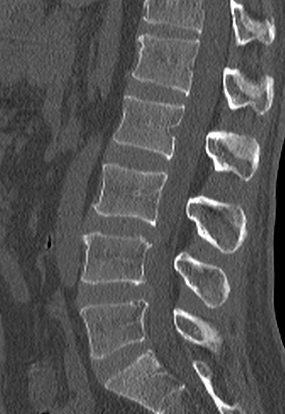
Lumbar spine CT, sagittal slice.
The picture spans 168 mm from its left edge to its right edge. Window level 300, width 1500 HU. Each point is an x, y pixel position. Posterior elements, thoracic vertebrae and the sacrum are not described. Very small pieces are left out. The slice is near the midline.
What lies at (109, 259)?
The L4 body.
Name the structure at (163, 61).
The L1 body.
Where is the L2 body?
(146, 124).
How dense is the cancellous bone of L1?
Mean attenuation inside L1: about 140 HU.